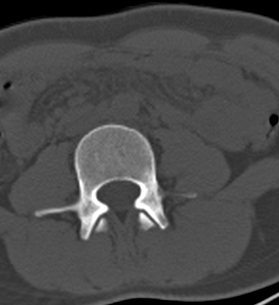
CT of the lumbar spine, axial slice.
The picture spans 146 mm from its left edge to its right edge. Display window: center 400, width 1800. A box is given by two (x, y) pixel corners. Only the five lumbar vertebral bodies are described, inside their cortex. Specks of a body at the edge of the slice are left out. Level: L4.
Position of the L4 body: box (77, 127)-(153, 190).
The L4 vertebral body is shown. It measures about 40 mm across and 33 mm from front to back on this slice.